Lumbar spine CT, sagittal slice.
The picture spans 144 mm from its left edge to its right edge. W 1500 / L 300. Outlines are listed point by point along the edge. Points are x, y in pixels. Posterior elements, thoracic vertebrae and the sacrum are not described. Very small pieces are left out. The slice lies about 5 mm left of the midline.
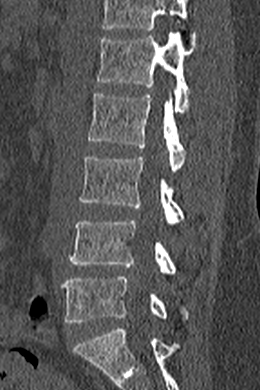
Lumbar vertebral bodies on this slice: L1, L2, L3, L4 and L5. Trabecular attenuation: 170 HU at L1, 170 HU at L2, 160 HU at L3, 200 HU at L4 and 210 HU at L5. Inside its endplates, L1 is about 22 mm high at the front, 22 mm centrally and 25 mm at the back.
{"L1 body": "outline (147, 38) (154, 46) (149, 85) (99, 81) (104, 40) (115, 43)", "L2 body": "outline (98, 94) (115, 99) (148, 98) (142, 145) (90, 139)", "L3 body": "outline (87, 159) (141, 159) (136, 182) (137, 206) (92, 201) (84, 203)", "L4 body": "outline (124, 222) (131, 222) (134, 225) (130, 239) (121, 244) (121, 246) (128, 251) (130, 264) (119, 264) (117, 262) (85, 262) (78, 264) (74, 260) (79, 236) (78, 224) (121, 224)", "L5 body": "outline (120, 278) (125, 281) (123, 294) (118, 299) (125, 310) (122, 317) (91, 317) (79, 322) (67, 320) (69, 280)"}